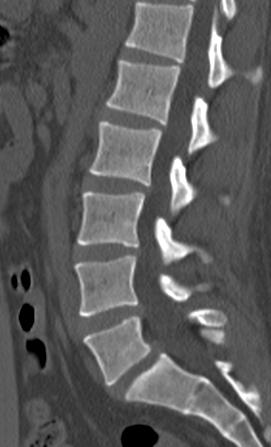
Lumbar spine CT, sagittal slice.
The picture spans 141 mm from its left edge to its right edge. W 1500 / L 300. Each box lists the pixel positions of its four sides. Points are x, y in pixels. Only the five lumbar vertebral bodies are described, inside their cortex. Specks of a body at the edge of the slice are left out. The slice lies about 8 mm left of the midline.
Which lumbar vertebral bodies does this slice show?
L1, L2, L3, L4 and L5.
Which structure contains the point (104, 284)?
The L4 vertebral body.
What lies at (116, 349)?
The L5 vertebral body.
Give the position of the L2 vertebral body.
Box left=94, top=128, right=159, bottom=184.
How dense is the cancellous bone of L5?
The cancellous bone of L5 measures about 300 HU.